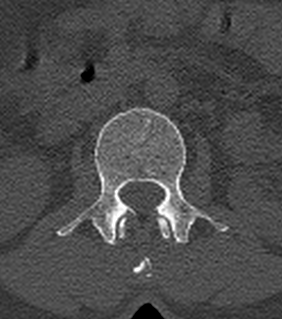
Lumbar spine CT, transverse slice.
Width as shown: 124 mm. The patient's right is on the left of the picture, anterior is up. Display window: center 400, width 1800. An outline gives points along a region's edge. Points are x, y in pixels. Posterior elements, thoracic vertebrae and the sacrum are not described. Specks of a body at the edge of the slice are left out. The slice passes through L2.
Findings: The slice cuts through the L2 vertebral body. Here it is about 38 mm across and 35 mm from front to back.
Body of L2: outline 131,111 156,113 177,130 184,164 174,191 154,179 128,179 115,190 106,187 97,160 99,139 109,122.